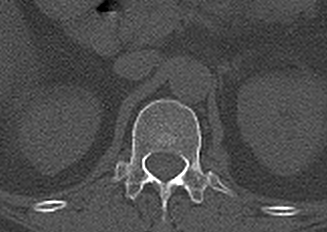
CT of the lumbar spine, transverse slice.
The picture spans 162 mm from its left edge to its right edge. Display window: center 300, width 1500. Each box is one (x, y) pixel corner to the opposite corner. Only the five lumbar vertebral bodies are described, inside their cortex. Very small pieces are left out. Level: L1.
{"body of L1": "box (134, 102) to (199, 162)"}
The L1 vertebral body is shown. It measures about 32 mm across and 30 mm from front to back on this slice.